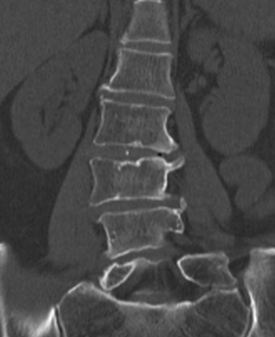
Lumbar CT, coronal slice.
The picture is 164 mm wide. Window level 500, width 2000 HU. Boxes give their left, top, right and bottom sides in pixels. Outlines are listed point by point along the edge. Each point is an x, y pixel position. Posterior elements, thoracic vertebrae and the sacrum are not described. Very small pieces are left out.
The slice cuts through L1, L2, L3, L4 and L5. The cancellous bone measures about 100 HU at L1, 120 HU at L2, 120 HU at L3 and 120 HU at L4.
Position of the L1 vertebral body: box left=111, top=50, right=172, bottom=97.
The L2 vertebral body is at box left=97, top=102, right=171, bottom=149.
Position of the L3 vertebral body: box left=92, top=158, right=167, bottom=205.
L4 vertebral body: box left=102, top=207, right=177, bottom=255.
Position of the L5 vertebral body: outline (132, 265) (127, 273) (123, 271) (119, 275) (119, 280) (116, 283) (110, 283) (115, 267) (121, 270) (124, 270) (127, 266).